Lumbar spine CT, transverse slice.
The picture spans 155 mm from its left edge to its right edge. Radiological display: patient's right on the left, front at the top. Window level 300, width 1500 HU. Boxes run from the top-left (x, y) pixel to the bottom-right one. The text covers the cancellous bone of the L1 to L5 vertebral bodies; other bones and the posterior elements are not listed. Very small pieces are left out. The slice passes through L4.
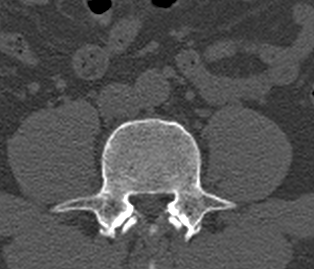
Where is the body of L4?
Box (104, 121) to (198, 197).
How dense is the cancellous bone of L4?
Trabecular attenuation at L4 is about 260 HU.